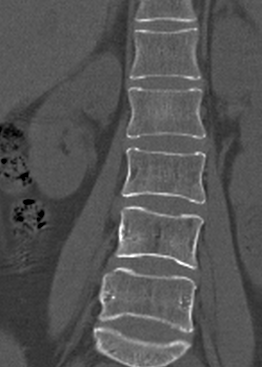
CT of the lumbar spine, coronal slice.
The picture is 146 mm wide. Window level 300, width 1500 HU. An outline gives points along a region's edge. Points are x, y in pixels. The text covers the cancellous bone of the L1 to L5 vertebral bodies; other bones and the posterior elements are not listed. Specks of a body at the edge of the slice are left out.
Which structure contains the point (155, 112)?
The body of L2.
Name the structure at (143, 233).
The body of L4.
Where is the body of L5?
Outline (117, 271) (136, 277) (191, 281) (191, 330) (131, 312) (103, 318) (105, 277).
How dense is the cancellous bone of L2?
Trabecular attenuation at L2 is about 130 HU.